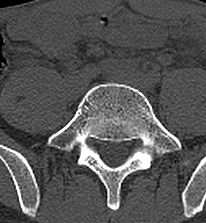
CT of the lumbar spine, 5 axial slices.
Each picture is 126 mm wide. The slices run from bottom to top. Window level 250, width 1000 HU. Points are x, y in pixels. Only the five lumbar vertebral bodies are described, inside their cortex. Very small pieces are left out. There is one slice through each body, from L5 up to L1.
Image 1, axial: L5 body at (114, 112).
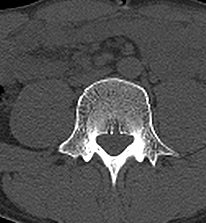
Image 2, axial: L4 body at (111, 106).
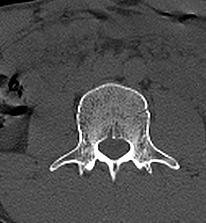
Image 3, axial: L3 body at (111, 111).
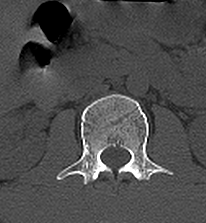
Image 4, axial: L2 body at (116, 120).
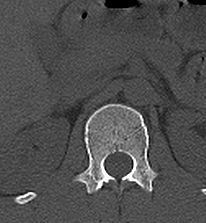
Image 5, axial: L1 body at (112, 128).
Summary: The cancellous bone measures about 200 HU at L1, 200 HU at L2, 200 HU at L3, 210 HU at L4 and 220 HU at L5.